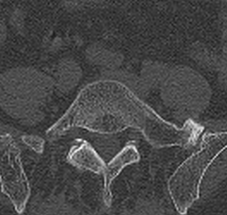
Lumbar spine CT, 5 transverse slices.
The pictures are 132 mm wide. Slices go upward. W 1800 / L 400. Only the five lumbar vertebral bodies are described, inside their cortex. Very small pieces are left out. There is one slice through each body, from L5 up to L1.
Image 1, axial: L5, about 110 HU.
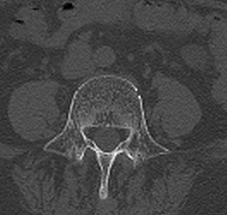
Image 2, axial: L4, about 70 HU.
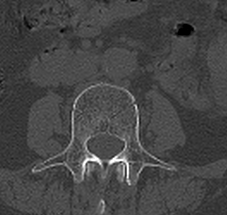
Image 3, axial: L3, about 60 HU.
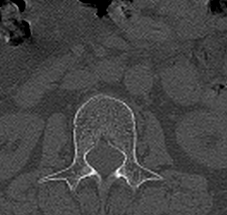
Image 4, axial: L2, about 60 HU.
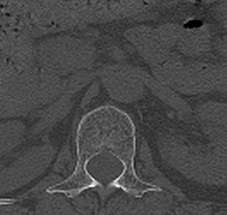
Image 5, axial: L1, about 80 HU.
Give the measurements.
Summary: Trabecular attenuation: 70 HU at L1, 60 HU at L2, 60 HU at L3, 60 HU at L4 and 100 HU at L5.